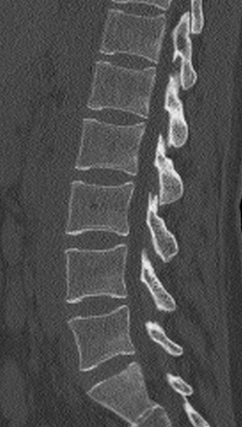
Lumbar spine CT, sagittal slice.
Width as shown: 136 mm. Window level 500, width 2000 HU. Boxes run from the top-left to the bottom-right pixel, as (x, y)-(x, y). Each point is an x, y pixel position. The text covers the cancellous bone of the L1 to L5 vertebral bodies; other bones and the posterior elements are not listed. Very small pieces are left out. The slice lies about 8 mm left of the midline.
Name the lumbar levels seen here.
L1, L2, L3, L4 and L5.
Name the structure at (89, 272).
The L4 body.
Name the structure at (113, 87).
The L1 body.
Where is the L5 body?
Box (71, 309)-(133, 369).
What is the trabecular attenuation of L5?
The cancellous bone of L5 measures about 180 HU.